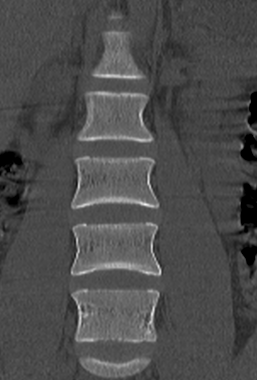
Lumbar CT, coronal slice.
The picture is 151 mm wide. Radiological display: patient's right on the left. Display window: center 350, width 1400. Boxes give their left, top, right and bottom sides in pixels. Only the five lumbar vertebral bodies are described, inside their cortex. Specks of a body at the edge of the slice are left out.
Lumbar vertebral bodies on this slice: L1, L2, L3, L4 and L5. Trabecular attenuation: 200 HU at L2, 190 HU at L3, 200 HU at L4 and 220 HU at L5.
Position of the L1 vertebral body: box left=95, top=52, right=140, bottom=76.
Position of the L2 vertebral body: box left=79, top=93, right=152, bottom=139.
L3 vertebral body: box left=72, top=159, right=157, bottom=207.
Position of the L4 vertebral body: box left=72, top=224, right=160, bottom=275.
L5 vertebral body: box left=73, top=290, right=158, bottom=338.